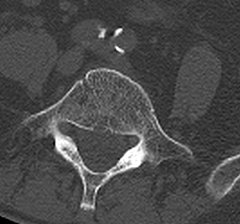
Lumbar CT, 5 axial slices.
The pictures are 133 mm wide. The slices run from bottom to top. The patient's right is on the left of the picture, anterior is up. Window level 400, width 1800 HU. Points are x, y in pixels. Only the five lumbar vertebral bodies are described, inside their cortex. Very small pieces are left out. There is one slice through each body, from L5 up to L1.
Image 1, axial: body of L5 at (105, 99).
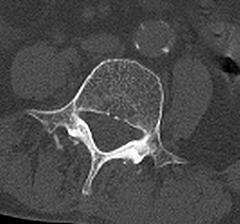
Image 2, axial: body of L4 at (126, 90).
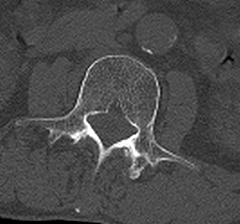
Image 3, axial: body of L3 at (116, 79).
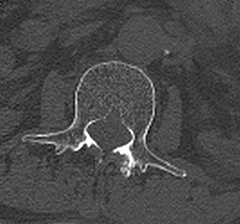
Image 4, axial: body of L2 at (114, 86).
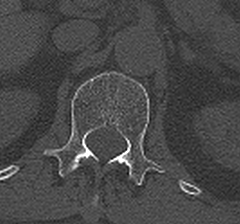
Image 5, axial: body of L1 at (114, 99).
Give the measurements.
The cancellous bone measures about 70 HU at L1, 60 HU at L2, 80 HU at L3, 100 HU at L4 and 110 HU at L5.